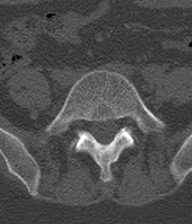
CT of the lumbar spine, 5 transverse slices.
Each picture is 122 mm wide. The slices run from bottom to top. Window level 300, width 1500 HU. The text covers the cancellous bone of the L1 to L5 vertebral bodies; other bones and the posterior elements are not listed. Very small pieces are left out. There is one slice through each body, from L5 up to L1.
Image 1, axial: L5, about 150 HU.
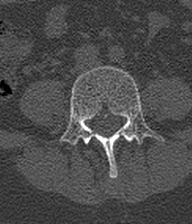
Image 2, axial: L4, about 130 HU.
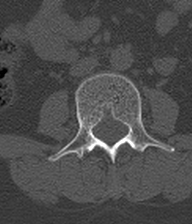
Image 3, axial: L3, about 120 HU.
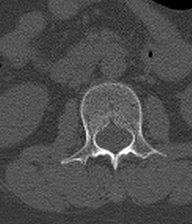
Image 4, axial: L2, about 130 HU.
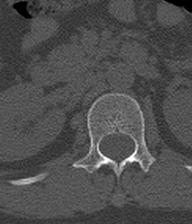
Image 5, axial: L1, about 150 HU.
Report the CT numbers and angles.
The cancellous bone measures about 130 HU at L1, 120 HU at L2, 120 HU at L3, 120 HU at L4 and 120 HU at L5.